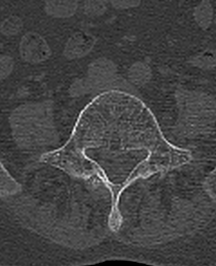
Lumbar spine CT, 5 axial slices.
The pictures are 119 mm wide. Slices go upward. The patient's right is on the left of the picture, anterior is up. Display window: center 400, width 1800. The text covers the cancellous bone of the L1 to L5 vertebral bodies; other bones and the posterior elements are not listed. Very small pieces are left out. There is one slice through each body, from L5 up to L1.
Image 1, axial: L5, about 50 HU.
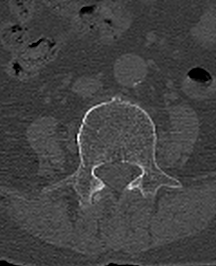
Image 2, axial: L4, about 40 HU.
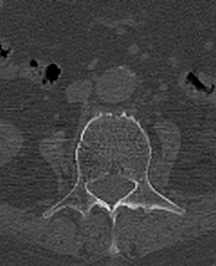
Image 3, axial: L3, about 40 HU.
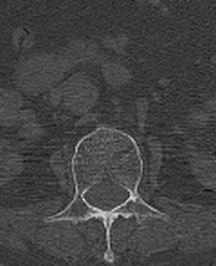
Image 4, axial: L2, about 60 HU.
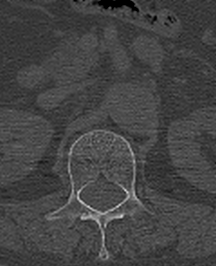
Image 5, axial: L1, about 60 HU.
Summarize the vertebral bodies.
- The cancellous bone measures about 50 HU at L1, 40 HU at L2, 40 HU at L3, 40 HU at L4 and 40 HU at L5.